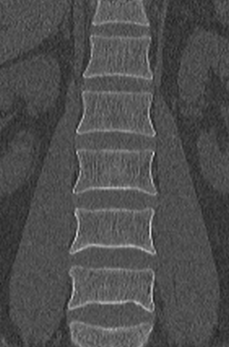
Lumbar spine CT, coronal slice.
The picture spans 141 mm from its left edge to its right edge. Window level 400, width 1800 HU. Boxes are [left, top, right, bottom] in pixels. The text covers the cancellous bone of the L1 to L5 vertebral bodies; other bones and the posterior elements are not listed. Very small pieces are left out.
The slice cuts through L1, L2, L3, L4 and L5. The cancellous bone measures about 140 HU at L1, 130 HU at L2, 130 HU at L3, 130 HU at L4 and 150 HU at L5.
Position of the body of L1: box [85, 36, 151, 80].
Body of L2: box [79, 92, 153, 137].
Body of L3: box [75, 151, 154, 194].
Body of L4: box [71, 210, 154, 253].
Position of the body of L5: box [70, 268, 153, 309].